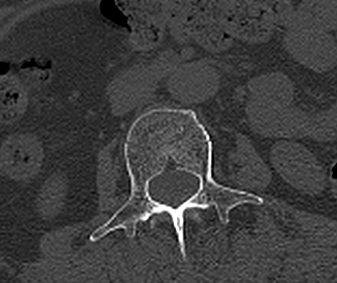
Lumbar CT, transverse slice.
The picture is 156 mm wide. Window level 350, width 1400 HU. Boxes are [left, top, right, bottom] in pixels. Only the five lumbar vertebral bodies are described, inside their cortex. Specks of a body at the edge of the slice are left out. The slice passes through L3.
- The slice cuts through the L3 vertebral body.
- The cancellous bone of L3 covers about 9.1 cm² here.
- Trabecular attenuation at L3 is about 80 HU.
L3 body: box [127, 112, 209, 185].